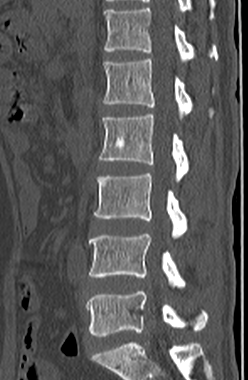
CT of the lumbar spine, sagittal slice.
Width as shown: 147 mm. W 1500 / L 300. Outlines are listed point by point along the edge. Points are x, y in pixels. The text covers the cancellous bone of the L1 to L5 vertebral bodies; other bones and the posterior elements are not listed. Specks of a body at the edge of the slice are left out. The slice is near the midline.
The L1 vertebral body is at outline (107, 62) (113, 64) (149, 62) (148, 87) (152, 95) (152, 105) (144, 103) (107, 103) (106, 98) (109, 92).
The L2 vertebral body is at outline (147, 116) (152, 117) (149, 136) (151, 163) (101, 158) (107, 141) (105, 118) (137, 119).
L3 vertebral body: outline (134, 177) (150, 178) (150, 217) (98, 217) (102, 187) (99, 179).
The L4 vertebral body is at outline (98, 237) (147, 237) (148, 244) (143, 257) (145, 274) (141, 276) (117, 271) (92, 276) (97, 252) (94, 239).
Position of the L5 vertebral body: outline (138, 293) (143, 294) (139, 313) (141, 330) (111, 330) (103, 335) (92, 331) (94, 319) (90, 303) (94, 298) (128, 298).
Findings: The slice shows the L1, L2, L3, L4 and L5 vertebral bodies. The cancellous bone measures about 290 HU at L1, 300 HU at L2, 260 HU at L3, 240 HU at L4 and 270 HU at L5. The angle from the top of L1 to the bottom of L5 measures less than 10°. Heights of L1 within the cortex: about 24 mm anterior, 23 mm central, 25 mm posterior.